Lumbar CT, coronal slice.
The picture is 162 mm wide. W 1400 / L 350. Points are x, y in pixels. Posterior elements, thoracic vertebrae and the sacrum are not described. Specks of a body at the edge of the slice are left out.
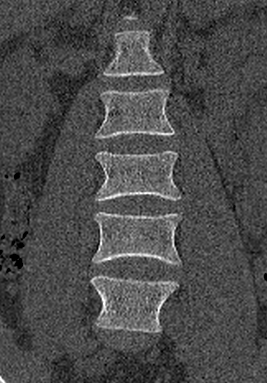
The body of L1 is at (133, 58).
The body of L2 is at (125, 112).
Position of the body of L3: (125, 175).
The body of L4 is at (120, 234).
The body of L5 is at (129, 305).
The slice shows the L1, L2, L3, L4 and L5 vertebral bodies.